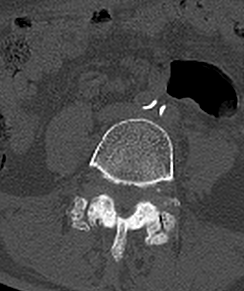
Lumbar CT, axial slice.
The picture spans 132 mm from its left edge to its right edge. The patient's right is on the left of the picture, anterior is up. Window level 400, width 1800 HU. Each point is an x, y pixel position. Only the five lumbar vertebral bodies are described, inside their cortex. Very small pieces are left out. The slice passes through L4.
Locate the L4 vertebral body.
(136, 151).
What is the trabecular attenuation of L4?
Mean attenuation inside L4: about 220 HU.